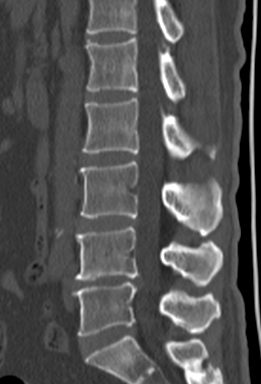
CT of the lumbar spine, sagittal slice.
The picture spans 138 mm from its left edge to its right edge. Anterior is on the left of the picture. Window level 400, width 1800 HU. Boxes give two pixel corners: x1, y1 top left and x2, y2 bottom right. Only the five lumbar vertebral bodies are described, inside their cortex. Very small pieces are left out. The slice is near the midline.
{"L1 body": "box x1=89 y1=42 x2=136 y2=90", "L2 body": "box x1=86 y1=101 x2=136 y2=153", "L3 body": "box x1=83 y1=164 x2=136 y2=216", "L4 body": "box x1=81 y1=230 x2=135 y2=279", "L5 body": "box x1=81 y1=285 x2=132 y2=336"}
Lumbar vertebral bodies on this slice: L1, L2, L3, L4 and L5. Trabecular attenuation: 230 HU at L1, 190 HU at L2, 180 HU at L3, 190 HU at L4 and 180 HU at L5. The angle between the upper endplate of L1 and the lower endplate of L5 is about 10°.